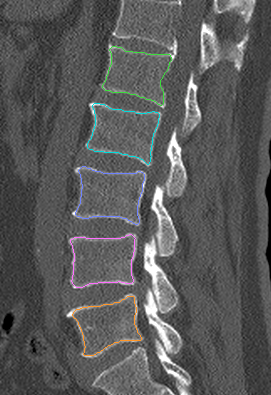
CT of the lumbar spine, sagittal slice, with regions outlined in color.
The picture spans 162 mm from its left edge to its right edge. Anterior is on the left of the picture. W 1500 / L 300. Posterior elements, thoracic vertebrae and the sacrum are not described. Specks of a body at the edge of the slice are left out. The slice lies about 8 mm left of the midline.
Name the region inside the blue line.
The cancellous bone of the body of L3. Mean attenuation inside L3: about 130 HU.
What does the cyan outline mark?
The cancellous bone of the body of L2.
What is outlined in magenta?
The cancellous bone of the body of L4.
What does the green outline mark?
The body of L1.
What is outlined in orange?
The cancellous bone of the body of L5. Trabecular attenuation at L5 is about 130 HU.